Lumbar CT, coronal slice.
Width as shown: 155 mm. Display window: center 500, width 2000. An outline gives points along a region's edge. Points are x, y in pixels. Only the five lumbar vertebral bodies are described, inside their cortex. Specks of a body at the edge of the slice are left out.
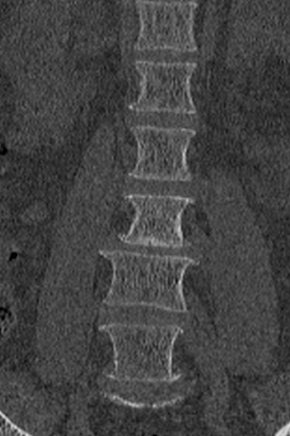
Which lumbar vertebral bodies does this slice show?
L1, L2, L3, L4 and L5.
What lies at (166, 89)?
The L1 body.
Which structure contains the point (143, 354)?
The L5 body.
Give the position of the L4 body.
Outline 110,252 189,259 179,278 183,311 153,304 106,302 115,281 115,263 106,254.
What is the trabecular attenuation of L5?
The cancellous bone of L5 measures about 80 HU.